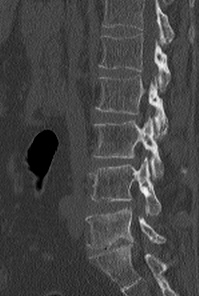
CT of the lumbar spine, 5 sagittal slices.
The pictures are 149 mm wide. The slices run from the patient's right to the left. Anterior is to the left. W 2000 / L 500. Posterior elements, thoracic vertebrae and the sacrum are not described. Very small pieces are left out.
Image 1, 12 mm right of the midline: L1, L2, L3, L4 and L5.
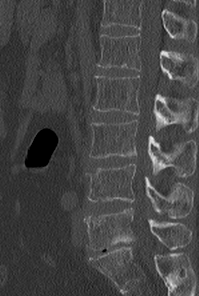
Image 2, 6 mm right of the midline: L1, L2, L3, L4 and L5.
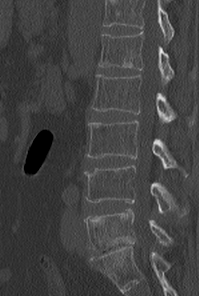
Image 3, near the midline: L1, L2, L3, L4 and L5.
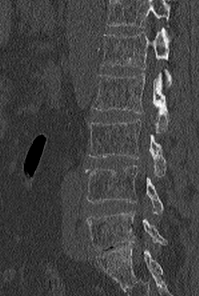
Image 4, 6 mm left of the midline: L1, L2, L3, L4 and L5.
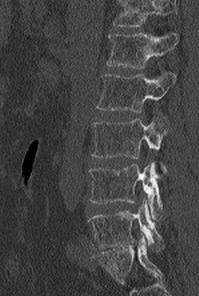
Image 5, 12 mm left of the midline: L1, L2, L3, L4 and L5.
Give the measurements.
- Trabecular attenuation: 80 HU at L1, 70 HU at L2, 70 HU at L3, 70 HU at L4 and 120 HU at L5.
- The angle between the upper endplate of L1 and the lower endplate of L5 is about 15°.
- Inside its endplates, L5 is about 24 mm high at the front, 19 mm centrally and 22 mm at the back.
- Inside its endplates, L2 is about 26 mm high at the front, 23 mm centrally and 27 mm at the back.